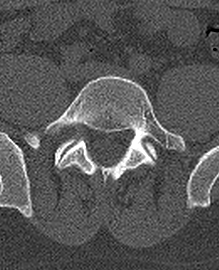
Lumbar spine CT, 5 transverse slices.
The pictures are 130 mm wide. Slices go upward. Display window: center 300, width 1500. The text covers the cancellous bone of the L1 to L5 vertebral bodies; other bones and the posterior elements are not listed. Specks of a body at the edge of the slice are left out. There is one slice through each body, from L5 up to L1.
Image 1, axial: L5, about 240 HU.
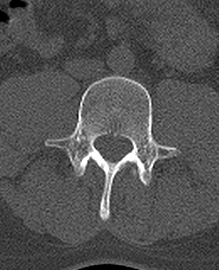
Image 2, axial: L4, about 170 HU.
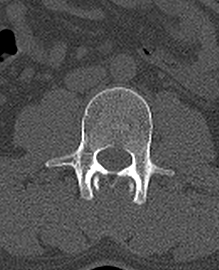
Image 3, axial: L3, about 160 HU.
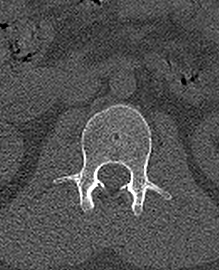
Image 4, axial: L2, about 170 HU.
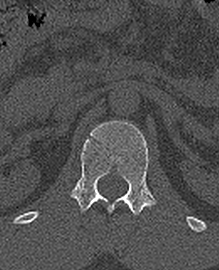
Image 5, axial: L1, about 180 HU.
Trabecular attenuation: 190 HU at L1, 190 HU at L2, 180 HU at L3, 180 HU at L4 and 210 HU at L5.